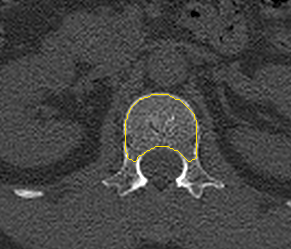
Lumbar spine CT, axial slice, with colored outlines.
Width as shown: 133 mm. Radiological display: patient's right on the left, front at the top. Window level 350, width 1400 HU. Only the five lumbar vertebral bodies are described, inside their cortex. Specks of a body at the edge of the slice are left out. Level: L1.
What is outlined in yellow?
The cancellous bone of the L1 body. Mean attenuation inside L1: about 180 HU.